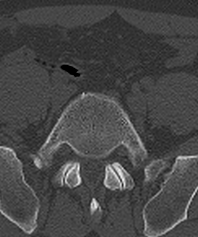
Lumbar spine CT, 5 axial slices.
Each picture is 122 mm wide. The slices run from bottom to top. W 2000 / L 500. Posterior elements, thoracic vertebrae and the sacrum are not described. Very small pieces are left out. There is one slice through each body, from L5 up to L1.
Image 1, axial: L5, about 180 HU.
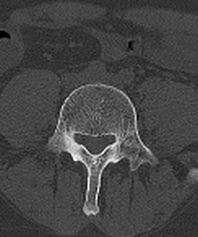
Image 2, axial: L4, about 160 HU.
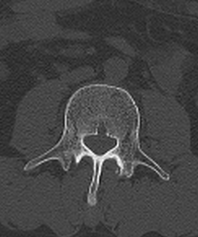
Image 3, axial: L3, about 160 HU.
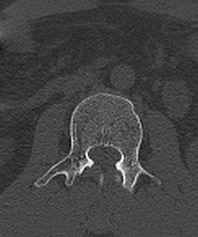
Image 4, axial: L2, about 150 HU.
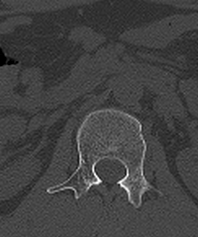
Image 5, axial: L1, about 140 HU.
The cancellous bone measures about 140 HU at L1, 160 HU at L2, 160 HU at L3, 160 HU at L4 and 180 HU at L5.